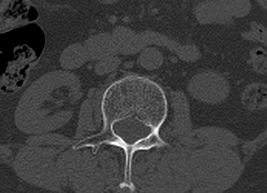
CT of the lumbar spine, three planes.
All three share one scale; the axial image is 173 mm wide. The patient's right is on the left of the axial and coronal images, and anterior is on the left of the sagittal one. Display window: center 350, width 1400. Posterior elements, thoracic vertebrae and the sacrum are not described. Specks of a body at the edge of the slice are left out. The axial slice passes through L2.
Image 1, axial: L2, about 70 HU.
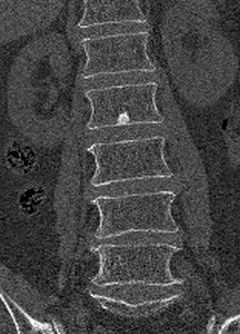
Image 2, coronal: L1, L2, L3, L4 and L5.
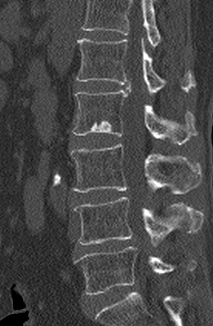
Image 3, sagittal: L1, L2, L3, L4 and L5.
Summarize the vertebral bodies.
Summary: The cancellous bone measures about 50 HU at L1, 50 HU at L2, 50 HU at L3, 40 HU at L4 and 50 HU at L5. Lordosis from the top of L1 to the bottom of L5 measures about 25°. Inside its endplates, L1 is about 25 mm high at the front, 23 mm centrally and 26 mm at the back. Heights of L2 within the cortex: about 26 mm anterior, 19 mm central, 26 mm posterior.